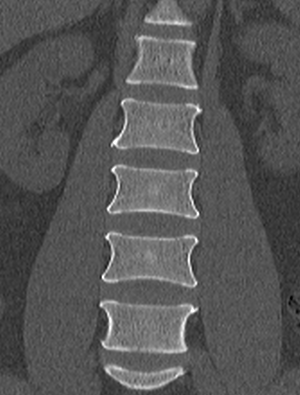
Lumbar CT, coronal slice.
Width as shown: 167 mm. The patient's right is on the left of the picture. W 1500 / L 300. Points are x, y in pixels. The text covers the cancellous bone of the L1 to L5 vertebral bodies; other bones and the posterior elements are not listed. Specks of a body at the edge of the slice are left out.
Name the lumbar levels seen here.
L1, L2, L3, L4 and L5.
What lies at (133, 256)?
The L4 vertebral body.
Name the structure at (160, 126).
The L2 vertebral body.
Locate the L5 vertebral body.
(152, 327).
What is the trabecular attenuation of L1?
Mean attenuation inside L1: about 220 HU.